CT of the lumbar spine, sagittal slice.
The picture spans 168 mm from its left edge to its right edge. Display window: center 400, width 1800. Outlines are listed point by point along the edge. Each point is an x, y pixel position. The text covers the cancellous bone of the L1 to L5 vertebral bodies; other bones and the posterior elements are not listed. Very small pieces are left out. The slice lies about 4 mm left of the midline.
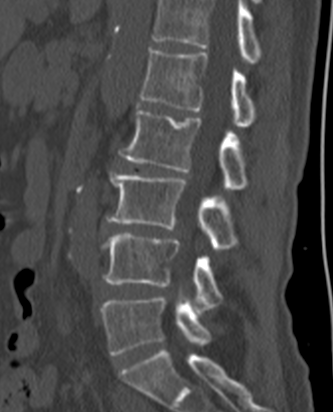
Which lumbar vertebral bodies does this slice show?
L1, L2, L3, L4 and L5.
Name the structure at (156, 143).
The body of L2.
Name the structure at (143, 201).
The body of L3.
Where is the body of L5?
Outline 156,300 162,301 158,316 160,340 139,342 113,354 104,307 111,302 130,304.
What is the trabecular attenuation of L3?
The cancellous bone of L3 measures about 110 HU.
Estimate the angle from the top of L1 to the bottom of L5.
Lordosis from the top of L1 to the bottom of L5 measures about 20°.